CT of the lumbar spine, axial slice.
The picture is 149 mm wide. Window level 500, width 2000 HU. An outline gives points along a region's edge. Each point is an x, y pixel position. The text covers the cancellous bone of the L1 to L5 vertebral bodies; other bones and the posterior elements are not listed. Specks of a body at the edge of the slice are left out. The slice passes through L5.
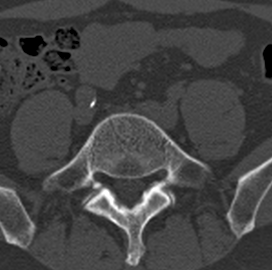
The L5 vertebral body is shown. It measures about 56 mm across and 32 mm from front to back on this slice.
L5 body: outline 118,116 152,123 178,149 178,162 142,175 112,175 80,165 80,154 100,125.